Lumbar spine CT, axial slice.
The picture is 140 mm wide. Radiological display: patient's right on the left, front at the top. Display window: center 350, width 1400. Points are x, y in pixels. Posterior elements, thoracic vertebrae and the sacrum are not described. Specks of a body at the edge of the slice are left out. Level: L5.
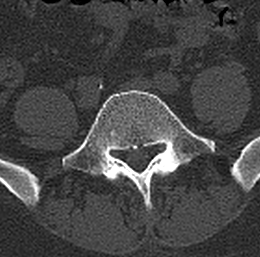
Position of the L5 body: (128, 119).
- The slice cuts through the L5 vertebral body.
- The cancellous bone of L5 covers about 10.8 cm² here.
- Trabecular attenuation at L5 is about 240 HU.